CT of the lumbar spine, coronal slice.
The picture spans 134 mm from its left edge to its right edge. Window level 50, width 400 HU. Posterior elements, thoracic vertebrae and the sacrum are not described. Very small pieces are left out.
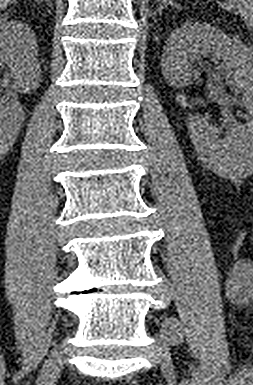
The slice shows the L1, L2, L3, L4 and L5 vertebral bodies. The cancellous bone measures about 110 HU at L1, 110 HU at L2, 110 HU at L3, 120 HU at L4 and 160 HU at L5.